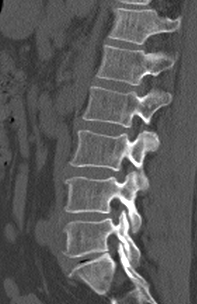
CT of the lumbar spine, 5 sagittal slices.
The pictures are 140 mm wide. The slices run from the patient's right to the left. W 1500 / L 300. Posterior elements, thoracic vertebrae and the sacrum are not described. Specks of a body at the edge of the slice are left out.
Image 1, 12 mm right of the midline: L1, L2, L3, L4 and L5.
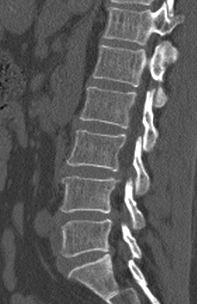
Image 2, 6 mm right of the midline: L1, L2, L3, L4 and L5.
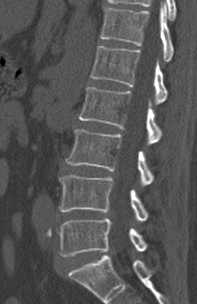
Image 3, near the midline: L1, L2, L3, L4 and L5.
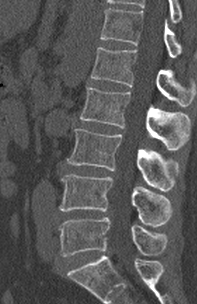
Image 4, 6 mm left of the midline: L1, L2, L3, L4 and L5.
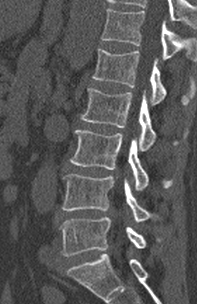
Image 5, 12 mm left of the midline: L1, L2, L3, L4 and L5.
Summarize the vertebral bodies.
Trabecular attenuation: 150 HU at L1, 130 HU at L2, 130 HU at L3, 140 HU at L4 and 150 HU at L5. Lordosis from the top of L1 to the bottom of L5 measures about 15°. Heights of L3 within the cortex: about 24 mm anterior, 20 mm central, 23 mm posterior. Inside its endplates, L2 is about 22 mm high at the front, 20 mm centrally and 23 mm at the back.